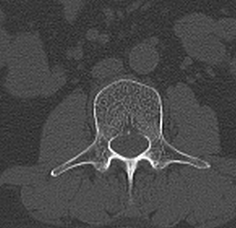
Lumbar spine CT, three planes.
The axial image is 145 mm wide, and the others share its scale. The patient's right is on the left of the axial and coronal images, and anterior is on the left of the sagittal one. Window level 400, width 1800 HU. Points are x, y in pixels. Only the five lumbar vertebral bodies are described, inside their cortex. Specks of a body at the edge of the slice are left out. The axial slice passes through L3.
Image 1, axial: L3 vertebral body at (113, 103).
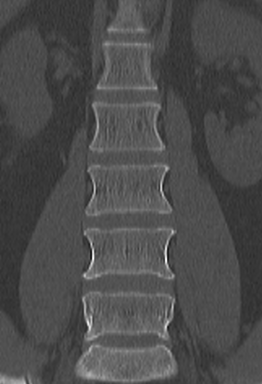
Image 2, coronal: L1 vertebral body at (126, 70); L2 vertebral body at (131, 125); L3 vertebral body at (128, 187); L4 vertebral body at (115, 251); L5 vertebral body at (107, 312).
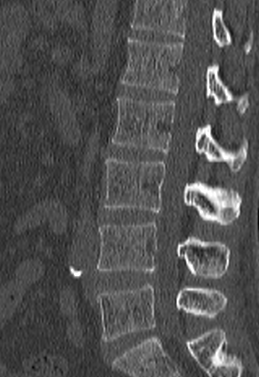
Image 3, sagittal: L1 vertebral body at (148, 65); L2 vertebral body at (139, 122); L3 vertebral body at (124, 191); L4 vertebral body at (119, 248); L5 vertebral body at (121, 312).
Trabecular attenuation: 140 HU at L1, 130 HU at L2, 130 HU at L3, 120 HU at L4 and 140 HU at L5. Lordosis from the top of L1 to the bottom of L5 measures about 20°. Heights of L5 within the cortex: about 29 mm anterior, 23 mm central, 26 mm posterior. Heights of L4 within the cortex: about 28 mm anterior, 26 mm central, 27 mm posterior.